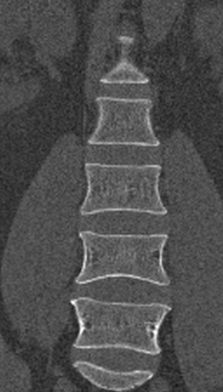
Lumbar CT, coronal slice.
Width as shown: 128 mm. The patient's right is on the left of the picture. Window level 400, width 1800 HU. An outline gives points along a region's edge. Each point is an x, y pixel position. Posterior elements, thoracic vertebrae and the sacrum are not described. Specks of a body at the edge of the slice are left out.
Position of the L1 vertebral body: outline 120,69 130,69 132,71 135,71 142,78 144,78 144,81 143,82 107,82 106,81 106,78 108,76 110,76.
L2 vertebral body: outline 101,99 149,101 148,126 157,143 93,143 101,126.
L3 vertebral body: outline 89,165 158,167 157,196 163,214 133,209 84,214 81,211 90,192.
L4 vertebral body: outline 82,233 164,236 160,265 168,282 161,284 136,275 106,275 78,282 87,259.
Position of the L5 vertebral body: outline 79,299 168,308 153,337 157,352 127,345 76,346 83,329 76,306.
The slice cuts through L1, L2, L3, L4 and L5. Trabecular attenuation: 140 HU at L2, 150 HU at L3, 150 HU at L4 and 170 HU at L5.